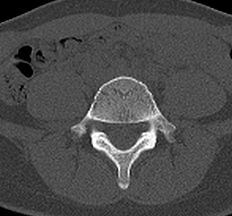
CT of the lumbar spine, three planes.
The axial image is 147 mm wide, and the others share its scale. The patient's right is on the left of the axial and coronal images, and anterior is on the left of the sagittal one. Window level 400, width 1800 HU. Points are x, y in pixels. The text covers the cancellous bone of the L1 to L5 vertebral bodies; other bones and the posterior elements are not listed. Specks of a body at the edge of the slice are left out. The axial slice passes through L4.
Image 1, axial: L4 body at (125, 100).
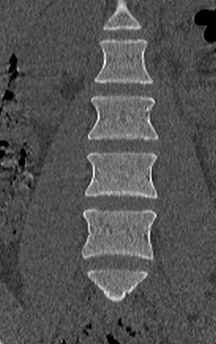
Image 2, coronal: L1 body at (124, 63); L2 body at (119, 116); L3 body at (115, 173); L4 body at (109, 231); L5 body at (115, 283).
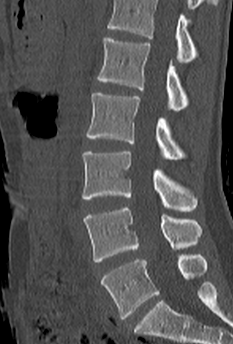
Image 3, sagittal: L1 body at (124, 61); L2 body at (112, 113); L3 body at (103, 171); L4 body at (105, 230); L5 body at (129, 285).
Summary: The cancellous bone measures about 280 HU at L1, 290 HU at L2, 290 HU at L3, 290 HU at L4 and 300 HU at L5. The angle between the upper endplate of L1 and the lower endplate of L5 is about 35°. Heights of L5 within the cortex: about 28 mm anterior, 24 mm central, 26 mm posterior. Inside its endplates, L2 is about 26 mm high at the front, 26 mm centrally and 28 mm at the back.